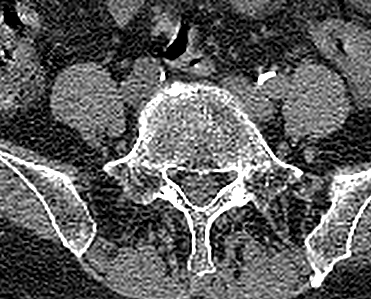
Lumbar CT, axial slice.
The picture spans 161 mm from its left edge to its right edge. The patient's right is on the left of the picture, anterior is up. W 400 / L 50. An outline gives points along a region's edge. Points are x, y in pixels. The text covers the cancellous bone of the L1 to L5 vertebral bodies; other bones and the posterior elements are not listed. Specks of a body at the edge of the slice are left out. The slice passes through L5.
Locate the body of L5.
Outline 185,89 198,96 210,89 241,110 264,143 268,162 246,170 215,167 206,172 179,165 160,170 139,162 135,151 156,101.
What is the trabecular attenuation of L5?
Mean attenuation inside L5: about 70 HU.